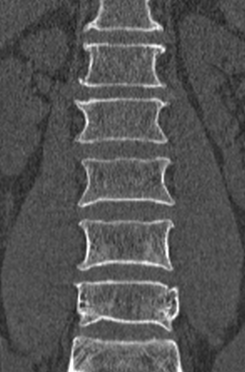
CT of the lumbar spine, coronal slice.
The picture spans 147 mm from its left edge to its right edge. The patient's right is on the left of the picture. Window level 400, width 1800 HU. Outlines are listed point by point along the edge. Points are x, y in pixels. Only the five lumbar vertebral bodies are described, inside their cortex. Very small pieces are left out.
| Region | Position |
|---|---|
| L1 vertebral body | outline 92,45 160,48 152,63 158,85 89,85 |
| L2 vertebral body | outline 117,100 160,102 162,104 157,110 157,125 165,142 137,139 82,142 80,137 88,126 88,115 82,103 96,104 |
| L3 vertebral body | outline 160,158 167,160 162,170 162,184 171,204 129,197 98,199 80,205 90,184 85,160 149,162 |
| L4 vertebral body | outline 86,220 103,224 155,224 168,220 165,252 170,269 147,261 104,261 82,269 90,249 88,232 81,226 |
| L5 vertebral body | outline 82,284 158,284 175,291 175,314 171,317 161,313 169,327 157,321 124,321 106,315 83,324 86,315 80,311 |
The slice shows the L1, L2, L3, L4 and L5 vertebral bodies. The cancellous bone measures about 140 HU at L1, 120 HU at L2, 110 HU at L3, 140 HU at L4 and 160 HU at L5.